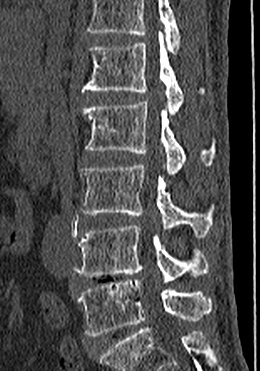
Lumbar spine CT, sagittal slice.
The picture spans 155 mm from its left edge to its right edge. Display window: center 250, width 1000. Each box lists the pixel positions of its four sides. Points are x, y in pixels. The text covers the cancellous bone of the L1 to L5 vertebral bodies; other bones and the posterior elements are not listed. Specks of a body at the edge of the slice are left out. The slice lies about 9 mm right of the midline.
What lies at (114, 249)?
The L4 body.
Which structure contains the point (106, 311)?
The L5 body.
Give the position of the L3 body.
Box left=82, top=167, right=142, bottom=214.
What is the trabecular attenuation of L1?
Mean attenuation inside L1: about 120 HU.